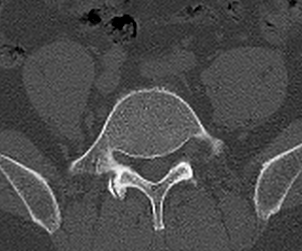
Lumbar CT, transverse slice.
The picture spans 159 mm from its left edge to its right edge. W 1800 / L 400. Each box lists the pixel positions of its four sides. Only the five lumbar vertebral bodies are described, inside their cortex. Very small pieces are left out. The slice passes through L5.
The L5 vertebral body is shown. It measures about 56 mm across and 34 mm from front to back on this slice. Trabecular attenuation at L5 is about 170 HU.
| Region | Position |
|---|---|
| L5 body | box left=96, top=90, right=202, bottom=155 |